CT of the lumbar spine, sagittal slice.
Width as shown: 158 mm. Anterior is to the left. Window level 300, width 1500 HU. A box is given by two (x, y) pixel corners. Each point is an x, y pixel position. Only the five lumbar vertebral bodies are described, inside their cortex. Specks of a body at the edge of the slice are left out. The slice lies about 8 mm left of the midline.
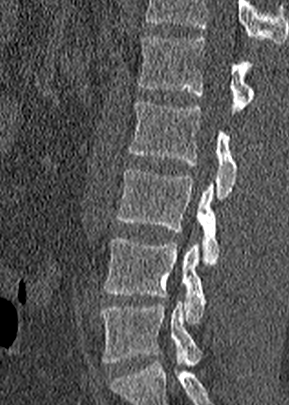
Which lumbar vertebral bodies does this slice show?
L1, L2, L3, L4 and L5.
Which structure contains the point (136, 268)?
The body of L4.
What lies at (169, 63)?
The body of L1.
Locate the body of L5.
Box (102, 307)-(162, 362).
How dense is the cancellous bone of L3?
Mean attenuation inside L3: about 170 HU.